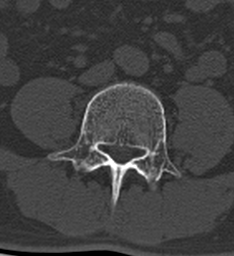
Lumbar spine CT, three planes.
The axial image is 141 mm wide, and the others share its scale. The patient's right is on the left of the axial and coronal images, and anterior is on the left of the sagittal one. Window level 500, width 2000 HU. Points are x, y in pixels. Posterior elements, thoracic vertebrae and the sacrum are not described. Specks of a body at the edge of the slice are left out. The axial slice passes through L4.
Image 1, axial: L4 vertebral body at (123, 114).
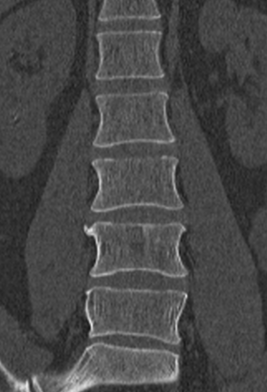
Image 2, coronal: L1 vertebral body at (123, 54); L2 vertebral body at (134, 117); L3 vertebral body at (147, 181); L4 vertebral body at (120, 246); L5 vertebral body at (148, 312).
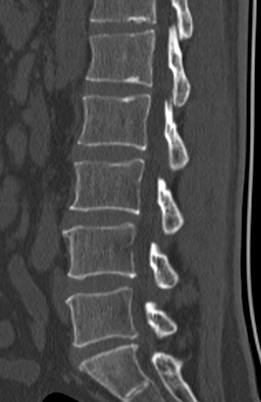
Image 3, sagittal: L1 vertebral body at (117, 58); L2 vertebral body at (109, 119); L3 vertebral body at (101, 185); L4 vertebral body at (95, 250); L5 vertebral body at (96, 316).
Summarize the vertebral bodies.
Summary: Trabecular attenuation: 150 HU at L1, 150 HU at L2, 140 HU at L3, 140 HU at L4 and 150 HU at L5. The angle from the top of L1 to the bottom of L5 measures less than 10°. Inside its endplates, L4 is about 30 mm high at the front, 26 mm centrally and 29 mm at the back. Inside its endplates, L5 is about 29 mm high at the front, 25 mm centrally and 30 mm at the back.